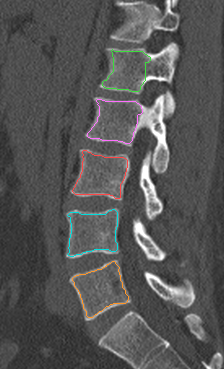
Lumbar spine CT, sagittal slice, with outlines drawn in.
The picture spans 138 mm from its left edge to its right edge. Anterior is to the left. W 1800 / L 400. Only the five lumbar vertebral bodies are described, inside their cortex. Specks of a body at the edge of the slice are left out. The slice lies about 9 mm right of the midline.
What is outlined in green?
The L1 body.
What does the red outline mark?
The L3 body. Mean attenuation inside L3: about 200 HU.
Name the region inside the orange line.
The cancellous bone of the L5 body. Trabecular attenuation at L5 is about 190 HU.
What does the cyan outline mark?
The L4 body.
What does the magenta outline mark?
The cancellous bone of the L2 body.